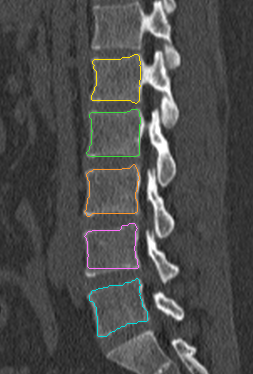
Lumbar CT, sagittal slice, with outlines drawn in.
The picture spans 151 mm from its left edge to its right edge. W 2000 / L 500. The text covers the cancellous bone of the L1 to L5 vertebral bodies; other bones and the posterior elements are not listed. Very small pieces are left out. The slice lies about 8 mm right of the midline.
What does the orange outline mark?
The cancellous bone of the L3 vertebral body. Mean attenuation inside L3: about 200 HU.
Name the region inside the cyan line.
The cancellous bone of the L5 vertebral body.
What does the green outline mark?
The cancellous bone of the L2 vertebral body.
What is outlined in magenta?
The L4 vertebral body. The cancellous bone of L4 measures about 200 HU.
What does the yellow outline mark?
The cancellous bone of the L1 vertebral body.